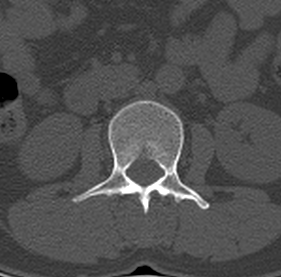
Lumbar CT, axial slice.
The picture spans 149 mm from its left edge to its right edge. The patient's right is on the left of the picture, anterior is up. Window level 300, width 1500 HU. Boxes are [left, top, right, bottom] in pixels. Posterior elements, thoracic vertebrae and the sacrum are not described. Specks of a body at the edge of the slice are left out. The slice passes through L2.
L2 body: box [111, 102, 181, 168].
The L2 vertebral body is shown. The cancellous bone of L2 covers about 9.9 cm² here. Trabecular attenuation at L2 is about 220 HU.